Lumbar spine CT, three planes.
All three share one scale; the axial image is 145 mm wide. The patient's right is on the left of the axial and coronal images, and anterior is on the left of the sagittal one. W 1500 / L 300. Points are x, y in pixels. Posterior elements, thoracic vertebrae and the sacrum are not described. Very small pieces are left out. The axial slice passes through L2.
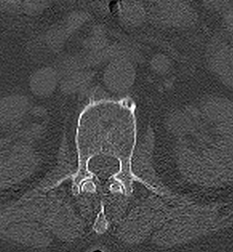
Image 1, axial: body of L2 at (106, 127).
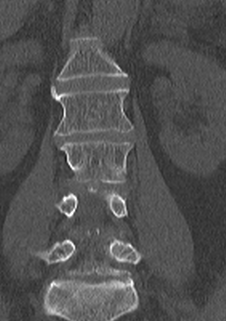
Image 2, coronal: body of L1 at (87, 62); body of L2 at (93, 111); body of L3 at (111, 155); body of L4 at (116, 203); body of L5 at (118, 251).
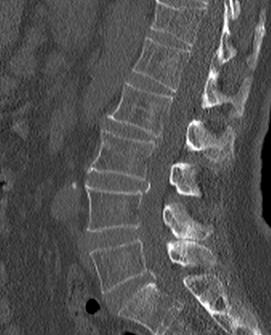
Image 3, sagittal: body of L1 at (162, 64); body of L2 at (144, 110); body of L3 at (119, 155); body of L4 at (108, 209); body of L5 at (114, 264).
Trabecular attenuation: 80 HU at L1, 80 HU at L2, 70 HU at L3, 60 HU at L4 and 90 HU at L5. Lordosis from the top of L1 to the bottom of L5 measures about 45°. Inside its endplates, L4 is about 27 mm high at the front, 21 mm centrally and 22 mm at the back. Inside its endplates, L5 is about 28 mm high at the front, 20 mm centrally and 21 mm at the back.